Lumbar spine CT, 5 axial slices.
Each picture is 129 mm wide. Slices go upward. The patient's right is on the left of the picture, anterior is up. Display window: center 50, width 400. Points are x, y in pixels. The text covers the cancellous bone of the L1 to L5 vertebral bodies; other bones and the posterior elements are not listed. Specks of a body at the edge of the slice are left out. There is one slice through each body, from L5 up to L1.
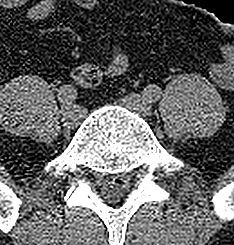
Image 1, axial: body of L5 at (111, 140).
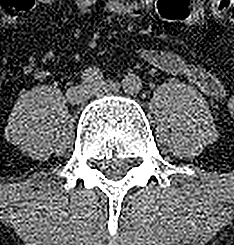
Image 2, axial: body of L4 at (114, 123).
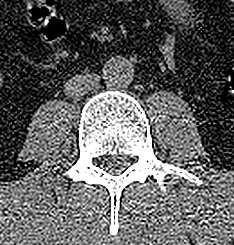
Image 3, axial: body of L3 at (111, 123).
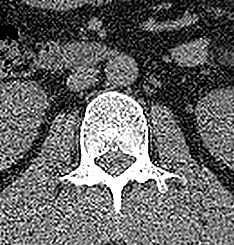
Image 4, axial: body of L2 at (113, 122).
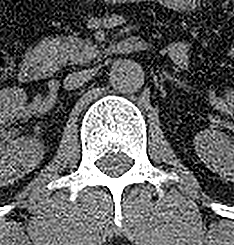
Image 5, axial: body of L1 at (113, 124).
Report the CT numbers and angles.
- The cancellous bone measures about 210 HU at L1, 200 HU at L2, 200 HU at L3, 200 HU at L4 and 190 HU at L5.